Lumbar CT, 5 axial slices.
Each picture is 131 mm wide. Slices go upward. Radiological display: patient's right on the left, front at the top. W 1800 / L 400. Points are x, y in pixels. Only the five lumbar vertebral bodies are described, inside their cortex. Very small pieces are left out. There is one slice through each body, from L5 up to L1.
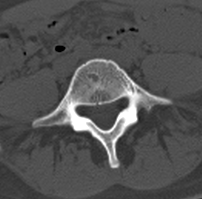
Image 1, axial: body of L5 at (97, 81).
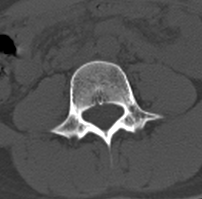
Image 2, axial: body of L4 at (96, 82).
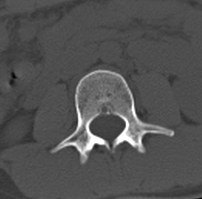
Image 3, axial: body of L3 at (99, 92).
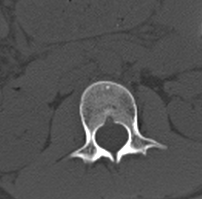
Image 4, axial: body of L2 at (102, 99).
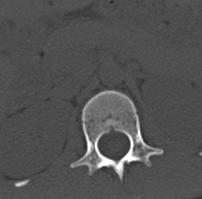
Image 5, axial: body of L1 at (109, 111).
- The cancellous bone measures about 280 HU at L1, 280 HU at L2, 290 HU at L3, 300 HU at L4 and 310 HU at L5.